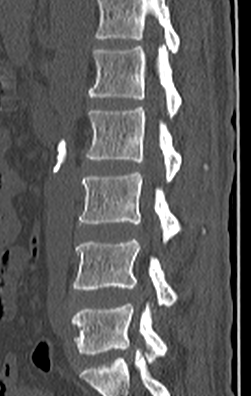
CT of the lumbar spine, sagittal slice.
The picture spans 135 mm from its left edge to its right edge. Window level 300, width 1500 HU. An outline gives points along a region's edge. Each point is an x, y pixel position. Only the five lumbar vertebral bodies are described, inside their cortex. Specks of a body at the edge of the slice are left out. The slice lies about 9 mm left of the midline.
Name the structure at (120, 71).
The L1 body.
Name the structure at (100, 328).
The L5 body.
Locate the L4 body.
Outline (84, 244) (136, 244) (130, 268) (133, 285) (76, 289) (83, 262) (79, 247).
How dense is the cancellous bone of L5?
Trabecular attenuation at L5 is about 270 HU.